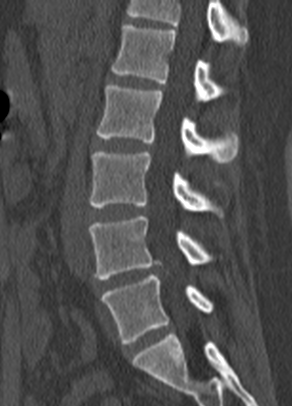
Lumbar CT, sagittal slice.
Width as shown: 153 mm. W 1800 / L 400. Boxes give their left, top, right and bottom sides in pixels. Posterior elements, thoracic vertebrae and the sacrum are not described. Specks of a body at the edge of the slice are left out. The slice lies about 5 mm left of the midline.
The slice shows the L1, L2, L3, L4 and L5 vertebral bodies. Trabecular attenuation: 250 HU at L1, 250 HU at L2, 220 HU at L3, 220 HU at L4 and 260 HU at L5. The angle between the upper endplate of L1 and the lower endplate of L5 is about 25°. Heights of L5 within the cortex: about 28 mm anterior, 23 mm central, 24 mm posterior.
{"L1 vertebral body": "box left=114, top=28, right=172, bottom=81", "L2 vertebral body": "box left=100, top=87, right=159, bottom=142", "L3 vertebral body": "box left=92, top=156, right=148, bottom=205", "L4 vertebral body": "box left=91, top=218, right=150, bottom=278", "L5 vertebral body": "box left=104, top=278, right=165, bottom=342"}